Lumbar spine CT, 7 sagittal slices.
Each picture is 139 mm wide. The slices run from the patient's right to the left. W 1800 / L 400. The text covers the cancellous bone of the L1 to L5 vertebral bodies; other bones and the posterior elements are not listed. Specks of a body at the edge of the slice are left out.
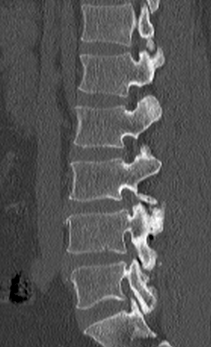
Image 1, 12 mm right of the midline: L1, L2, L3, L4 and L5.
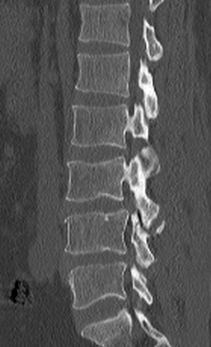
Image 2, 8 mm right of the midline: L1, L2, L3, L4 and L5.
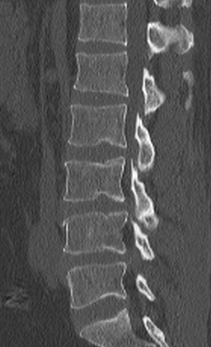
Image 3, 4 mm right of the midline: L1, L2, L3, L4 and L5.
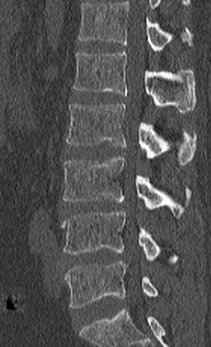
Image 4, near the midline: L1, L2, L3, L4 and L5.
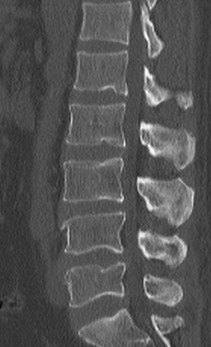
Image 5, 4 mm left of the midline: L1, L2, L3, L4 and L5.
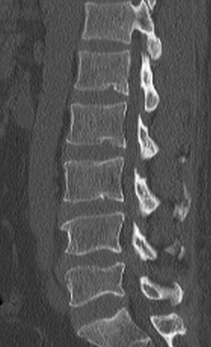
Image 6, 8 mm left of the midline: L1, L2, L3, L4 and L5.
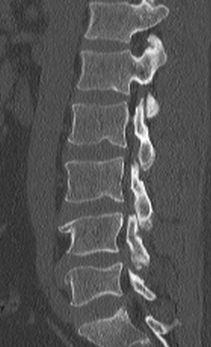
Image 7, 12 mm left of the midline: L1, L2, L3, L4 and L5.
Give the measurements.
- Trabecular attenuation: 160 HU at L1, 150 HU at L2, 140 HU at L3, 150 HU at L4 and 160 HU at L5.
- The angle between the upper endplate of L1 and the lower endplate of L5 is about 15°.
- Inside its endplates, L3 is about 27 mm high at the front, 21 mm centrally and 27 mm at the back.
- Heights of L1 within the cortex: about 25 mm anterior, 23 mm central, 28 mm posterior.